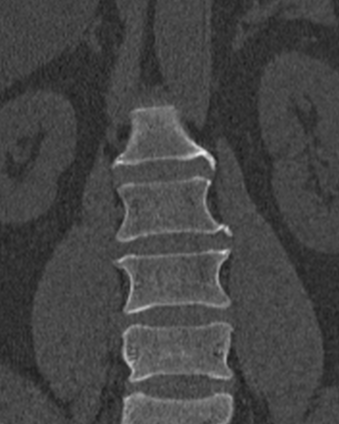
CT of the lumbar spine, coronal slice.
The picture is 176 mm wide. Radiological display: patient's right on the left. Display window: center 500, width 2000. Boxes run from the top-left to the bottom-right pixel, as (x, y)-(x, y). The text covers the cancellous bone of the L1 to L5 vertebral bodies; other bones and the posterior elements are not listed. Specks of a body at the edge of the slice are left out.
The slice cuts through L2, L3, L4 and L5.
Body of L2: box (121, 107)-(203, 163).
Body of L3: box (119, 180)-(217, 240).
The body of L4 is at box (121, 251)-(228, 311).
Position of the body of L5: box (126, 323)-(230, 379).